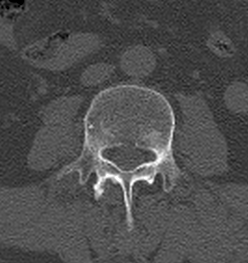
Lumbar spine CT, axial slice.
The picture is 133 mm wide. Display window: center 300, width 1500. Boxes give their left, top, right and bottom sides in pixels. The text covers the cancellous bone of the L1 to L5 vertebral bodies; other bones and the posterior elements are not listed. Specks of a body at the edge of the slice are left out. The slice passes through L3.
- The L3 vertebral body is shown.
- The cancellous bone of L3 covers about 12.7 cm² here.
- Mean attenuation inside L3: about 110 HU.
Position of the L3 body: box left=86, top=87, right=172, bottom=151.